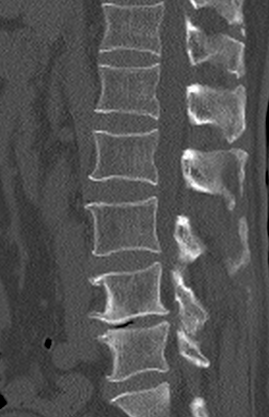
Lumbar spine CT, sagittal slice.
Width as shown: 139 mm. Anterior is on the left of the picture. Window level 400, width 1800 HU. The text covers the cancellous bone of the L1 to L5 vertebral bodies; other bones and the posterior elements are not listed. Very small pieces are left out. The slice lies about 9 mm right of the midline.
The slice cuts through L1, L2, L3, L4 and L5. Trabecular attenuation: 130 HU at L1, 110 HU at L2, 100 HU at L3, 140 HU at L4 and 170 HU at L5.